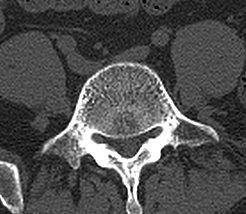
Lumbar CT, 5 axial slices.
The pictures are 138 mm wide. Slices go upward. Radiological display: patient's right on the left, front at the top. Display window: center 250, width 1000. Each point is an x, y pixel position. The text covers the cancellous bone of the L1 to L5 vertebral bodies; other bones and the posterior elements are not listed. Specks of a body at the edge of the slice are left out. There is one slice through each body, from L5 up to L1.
Image 1, axial: body of L5 at (124, 99).
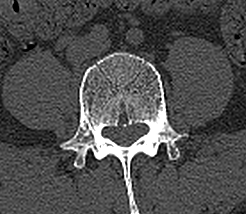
Image 2, axial: body of L4 at (122, 78).
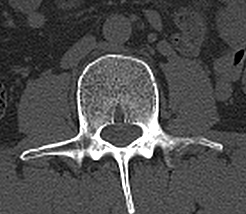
Image 3, axial: body of L3 at (113, 79).
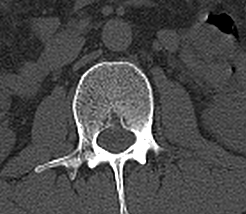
Image 4, axial: body of L2 at (119, 88).
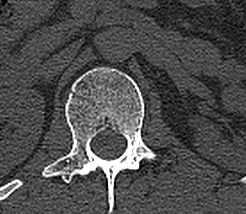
Image 5, axial: body of L1 at (102, 96).
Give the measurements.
- Trabecular attenuation: 180 HU at L1, 180 HU at L2, 170 HU at L3, 180 HU at L4 and 180 HU at L5.